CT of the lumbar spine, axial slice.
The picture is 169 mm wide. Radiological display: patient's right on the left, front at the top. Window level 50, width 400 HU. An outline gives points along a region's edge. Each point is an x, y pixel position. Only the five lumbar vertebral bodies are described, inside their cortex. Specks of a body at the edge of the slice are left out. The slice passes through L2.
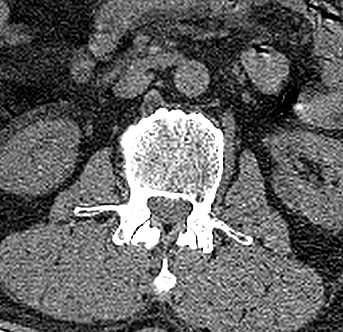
The slice cuts through the L2 vertebral body. Here it is about 45 mm across and 43 mm from front to back.
L2 vertebral body: outline (175, 118) (204, 121) (218, 134) (218, 181) (204, 206) (178, 193) (153, 192) (137, 198) (128, 166) (128, 140) (148, 121).